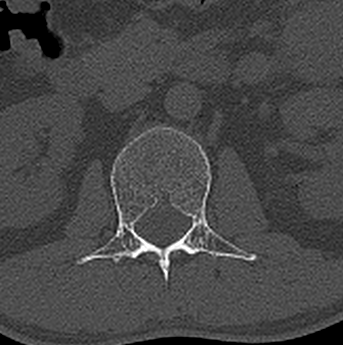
CT of the lumbar spine, transverse slice.
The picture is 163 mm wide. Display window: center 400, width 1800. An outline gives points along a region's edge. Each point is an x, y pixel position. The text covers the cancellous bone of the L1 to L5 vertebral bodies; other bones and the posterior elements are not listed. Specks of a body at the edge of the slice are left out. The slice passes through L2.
L2 vertebral body: outline (153, 129) (182, 134) (205, 157) (209, 189) (201, 217) (183, 212) (166, 188) (134, 222) (122, 225) (114, 164) (128, 146).
- The slice cuts through the L2 vertebral body.
- It measures about 45 mm across and 45 mm from front to back on this slice.